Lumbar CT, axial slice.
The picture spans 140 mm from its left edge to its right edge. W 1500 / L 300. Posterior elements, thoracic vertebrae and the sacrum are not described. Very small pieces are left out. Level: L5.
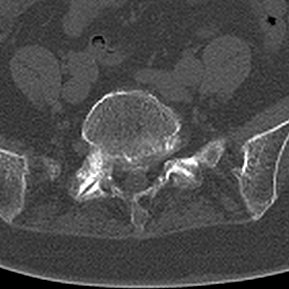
Findings: The slice cuts through the L5 vertebral body. It measures about 46 mm across and 31 mm from front to back on this slice.